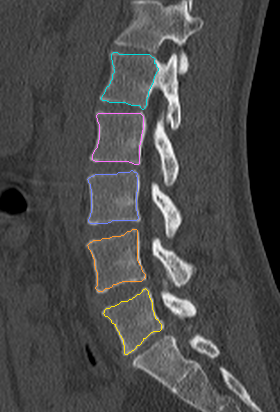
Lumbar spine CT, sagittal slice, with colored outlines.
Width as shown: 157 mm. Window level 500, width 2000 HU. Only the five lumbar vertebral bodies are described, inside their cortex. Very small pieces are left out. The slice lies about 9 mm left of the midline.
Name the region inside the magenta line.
The L2 vertebral body. The cancellous bone of L2 measures about 220 HU.
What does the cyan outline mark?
The cancellous bone of the L1 vertebral body. The cancellous bone of L1 measures about 210 HU.
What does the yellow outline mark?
The cancellous bone of the L5 vertebral body. The cancellous bone of L5 measures about 230 HU.
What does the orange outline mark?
The L4 vertebral body.
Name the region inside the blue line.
The L3 vertebral body. Mean attenuation inside L3: about 270 HU.